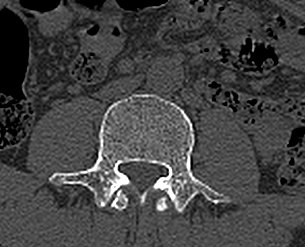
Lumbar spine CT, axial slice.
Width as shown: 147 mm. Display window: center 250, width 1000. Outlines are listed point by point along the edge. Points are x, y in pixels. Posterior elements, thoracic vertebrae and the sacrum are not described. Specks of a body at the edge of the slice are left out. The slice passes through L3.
- The L3 vertebral body is shown.
- Here it is about 43 mm across and 38 mm from front to back.
- The cancellous bone of L3 measures about 140 HU.
Position of the L3 vertebral body: outline 134,96 161,98 189,120 187,176 177,177 165,164 149,160 102,164 104,116 114,104.